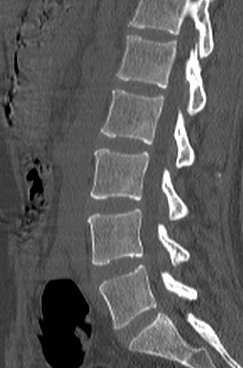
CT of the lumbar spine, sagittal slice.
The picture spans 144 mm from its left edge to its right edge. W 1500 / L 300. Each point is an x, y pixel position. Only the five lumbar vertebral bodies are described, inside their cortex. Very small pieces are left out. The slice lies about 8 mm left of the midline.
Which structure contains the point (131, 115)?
The L2 vertebral body.
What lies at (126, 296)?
The L5 vertebral body.
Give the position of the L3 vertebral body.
(116, 175).
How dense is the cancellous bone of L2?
Mean attenuation inside L2: about 190 HU.